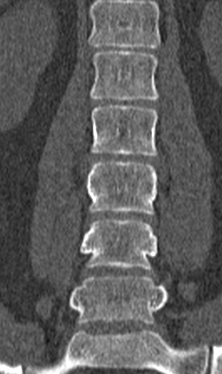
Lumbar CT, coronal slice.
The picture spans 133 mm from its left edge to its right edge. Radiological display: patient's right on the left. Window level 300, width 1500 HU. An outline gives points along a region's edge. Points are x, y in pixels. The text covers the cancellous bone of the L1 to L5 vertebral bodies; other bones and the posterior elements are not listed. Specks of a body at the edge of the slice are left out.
The L1 body is at outline (103, 51) (152, 57) (154, 100) (92, 97) (98, 77) (97, 55), except outline (119, 72) (130, 72) (132, 75) (128, 82) (123, 82) (118, 80) (120, 77).
The L2 body is at outline (104, 107) (139, 107) (154, 112) (154, 153) (125, 152) (124, 141) (120, 152) (94, 152) (98, 139) (94, 115), except outline (123, 125) (130, 127) (131, 133) (116, 136) (115, 128).
L3 body: outline (104, 162) (122, 167) (140, 162) (151, 170) (154, 194) (149, 199) (150, 212) (92, 209) (98, 198) (90, 190) (90, 178) (98, 164), except outline (121, 184) (127, 184) (128, 187) (127, 187) (125, 190) (122, 190) (122, 189) (120, 192) (117, 192) (116, 189).
Position of the L4 body: outline (100, 221) (145, 222) (154, 241) (152, 251) (142, 254) (147, 264) (92, 264) (102, 251) (89, 251) (85, 241).
Position of the L5 body: outline (92, 278) (145, 278) (152, 281) (162, 293) (154, 301) (157, 308) (147, 306) (151, 320) (82, 318) (83, 307) (75, 298) (78, 297) (78, 288) (83, 288).
The slice shows the L1, L2, L3, L4 and L5 vertebral bodies. The cancellous bone measures about 250 HU at L1, 220 HU at L2, 210 HU at L3, 200 HU at L4 and 210 HU at L5.